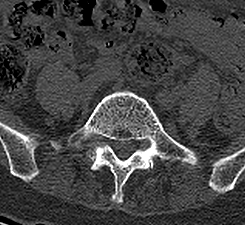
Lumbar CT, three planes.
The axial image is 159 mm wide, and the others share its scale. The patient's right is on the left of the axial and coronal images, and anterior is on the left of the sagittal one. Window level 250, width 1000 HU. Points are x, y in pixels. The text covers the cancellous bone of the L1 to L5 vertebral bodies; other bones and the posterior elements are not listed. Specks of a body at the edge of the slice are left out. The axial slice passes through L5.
Image 1, axial: L5 body at (127, 118).
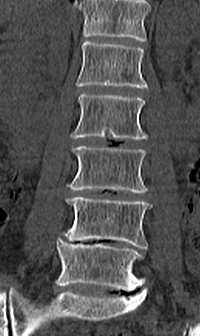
Image 2, coronal: L1 body at (111, 65); L2 body at (100, 114); L3 body at (118, 169); L4 body at (120, 218); L5 body at (109, 265).
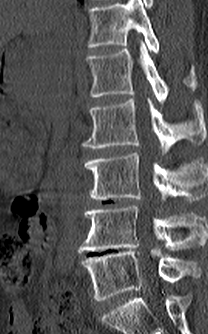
Image 3, sagittal: L1 body at (111, 73); L2 body at (113, 126); L3 body at (117, 177); L4 body at (117, 224); L5 body at (112, 278).
Summary: The cancellous bone measures about 120 HU at L1, 120 HU at L2, 100 HU at L3, 110 HU at L4 and 140 HU at L5. The angle between the upper endplate of L1 and the lower endplate of L5 is about 10°. Heights of L2 within the cortex: about 25 mm anterior, 22 mm central, 26 mm posterior. Heights of L1 within the cortex: about 26 mm anterior, 24 mm central, 26 mm posterior.